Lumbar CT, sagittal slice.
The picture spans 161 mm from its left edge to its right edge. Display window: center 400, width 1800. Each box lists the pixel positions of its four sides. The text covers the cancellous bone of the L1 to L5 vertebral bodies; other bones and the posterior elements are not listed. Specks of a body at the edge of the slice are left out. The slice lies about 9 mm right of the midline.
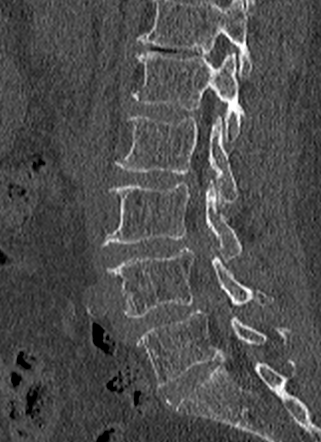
- Lumbar vertebral bodies on this slice: L1, L2, L3, L4 and L5.
- Trabecular attenuation: 80 HU at L1, 100 HU at L2, 70 HU at L3, 70 HU at L4 and 100 HU at L5.
Position of the body of L1: box left=139, top=55, right=208, bottom=109.
Position of the body of L2: box left=123, top=119, right=194, bottom=171.
Body of L3: box left=117, top=184, right=187, bottom=242.
The body of L4 is at box left=121, top=250, right=190, bottom=317.
The body of L5 is at box left=141, top=313, right=214, bottom=383.